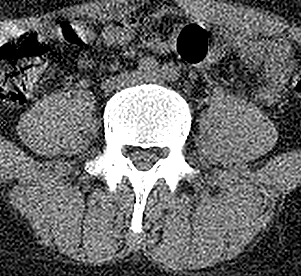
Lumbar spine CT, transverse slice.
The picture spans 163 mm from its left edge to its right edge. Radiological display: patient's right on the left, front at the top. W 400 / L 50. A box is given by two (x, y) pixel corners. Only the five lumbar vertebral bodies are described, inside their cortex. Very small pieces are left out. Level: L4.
The L4 vertebral body is shown. It measures about 45 mm across and 32 mm from front to back on this slice.
{"L4 body": "box (105, 86)-(188, 145)"}